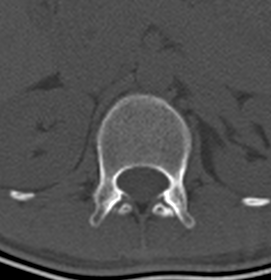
CT of the lumbar spine, transverse slice.
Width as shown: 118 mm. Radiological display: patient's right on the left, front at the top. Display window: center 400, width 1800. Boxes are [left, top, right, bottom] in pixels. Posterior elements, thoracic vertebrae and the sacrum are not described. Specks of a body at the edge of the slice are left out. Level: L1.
The slice cuts through the L1 vertebral body. Here it is about 37 mm across and 34 mm from front to back.
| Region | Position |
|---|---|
| body of L1 | box [101, 98, 186, 176] |